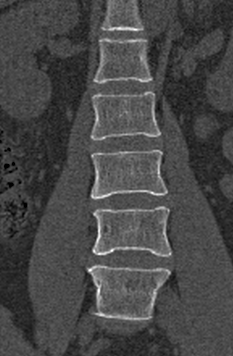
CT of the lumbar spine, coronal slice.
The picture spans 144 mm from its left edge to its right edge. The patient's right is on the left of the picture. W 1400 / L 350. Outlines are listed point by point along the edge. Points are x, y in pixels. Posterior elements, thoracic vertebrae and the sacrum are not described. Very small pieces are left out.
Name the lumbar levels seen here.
L1, L2, L3, L4 and L5.
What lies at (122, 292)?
The body of L5.
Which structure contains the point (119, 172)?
The body of L3.
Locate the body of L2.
Outline 147,95 153,95 153,122 158,135 135,132 93,138 98,121 96,97 141,98.
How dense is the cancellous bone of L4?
Mean attenuation inside L4: about 150 HU.